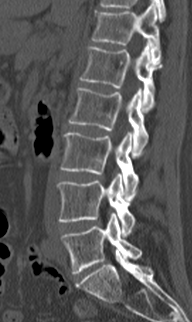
CT of the lumbar spine, 5 sagittal slices.
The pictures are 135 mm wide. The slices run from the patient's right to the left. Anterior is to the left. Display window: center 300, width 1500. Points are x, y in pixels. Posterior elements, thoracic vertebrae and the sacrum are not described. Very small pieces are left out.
Image 1, 12 mm right of the midline: body of L1 at (108, 67); body of L2 at (93, 108); body of L3 at (82, 153); body of L4 at (79, 201); body of L5 at (86, 248).
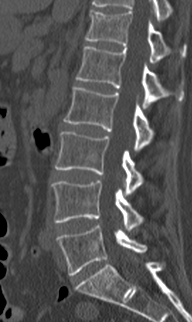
Image 2, 6 mm right of the midline: body of L1 at (102, 66); body of L2 at (87, 107); body of L3 at (77, 151); body of L4 at (73, 200); body of L5 at (79, 249).
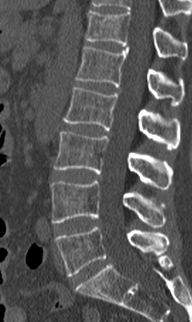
Image 3, near the midline: body of L1 at (97, 65); body of L2 at (87, 106); body of L3 at (75, 151); body of L4 at (69, 200); body of L5 at (78, 250).
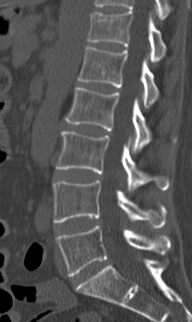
Image 4, 6 mm left of the midline: body of L1 at (101, 66); body of L2 at (89, 107); body of L3 at (79, 151); body of L4 at (70, 200); body of L5 at (78, 249).
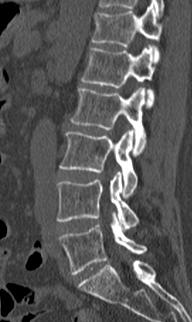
Image 5, 12 mm left of the midline: body of L1 at (107, 67); body of L2 at (98, 109); body of L3 at (84, 152); body of L4 at (75, 200); body of L5 at (83, 248).
Summary: The cancellous bone measures about 110 HU at L1, 80 HU at L2, 100 HU at L3, 100 HU at L4 and 100 HU at L5. Lordosis from the top of L1 to the bottom of L5 measures about 35°. Inside its endplates, L1 is about 23 mm high at the front, 20 mm centrally and 22 mm at the back. Heights of L5 within the cortex: about 27 mm anterior, 20 mm central, 21 mm posterior.